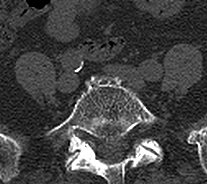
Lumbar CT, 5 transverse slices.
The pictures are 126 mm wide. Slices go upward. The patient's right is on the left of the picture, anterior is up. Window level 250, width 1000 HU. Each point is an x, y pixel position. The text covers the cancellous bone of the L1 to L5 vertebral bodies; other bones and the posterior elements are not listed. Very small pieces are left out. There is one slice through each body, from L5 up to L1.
Image 1, axial: body of L5 at (105, 111).
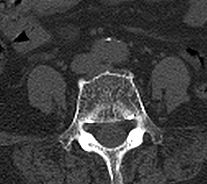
Image 2, axial: body of L4 at (117, 92).
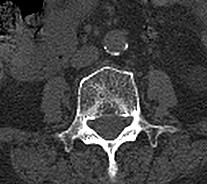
Image 3, axial: body of L3 at (108, 85).
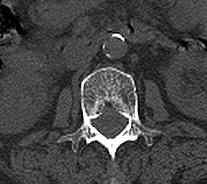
Image 4, axial: body of L2 at (108, 84).
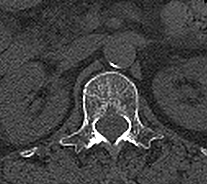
Image 5, axial: body of L1 at (110, 89).
Summary: Trabecular attenuation: 110 HU at L1, 120 HU at L2, 100 HU at L3, 100 HU at L4 and 80 HU at L5.